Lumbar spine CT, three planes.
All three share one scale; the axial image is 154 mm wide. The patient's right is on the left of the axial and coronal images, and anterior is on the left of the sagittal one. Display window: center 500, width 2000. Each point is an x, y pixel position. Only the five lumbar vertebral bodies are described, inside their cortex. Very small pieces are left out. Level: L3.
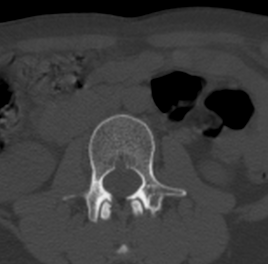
Image 1, axial: body of L3 at (121, 141).
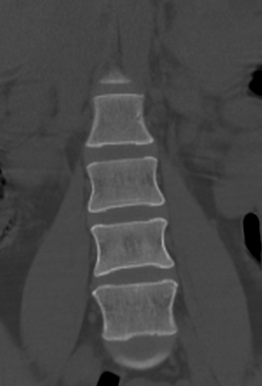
Image 2, coronal: body of L2 at (118, 120); body of L3 at (117, 183); body of L4 at (135, 244); body of L5 at (130, 309).
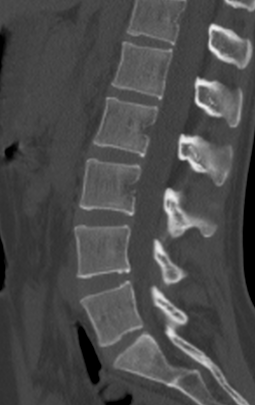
Image 3, sagittal: body of L1 at (142, 68); body of L2 at (124, 124); body of L3 at (111, 185); body of L4 at (101, 249); body of L5 at (113, 312).
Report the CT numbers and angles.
The cancellous bone measures about 200 HU at L1, 210 HU at L2, 220 HU at L3, 220 HU at L4 and 220 HU at L5. Lordosis from the top of L1 to the bottom of L5 measures about 40°. Inside its endplates, L2 is about 28 mm high at the front, 25 mm centrally and 27 mm at the back. Inside its endplates, L5 is about 30 mm high at the front, 24 mm centrally and 24 mm at the back.